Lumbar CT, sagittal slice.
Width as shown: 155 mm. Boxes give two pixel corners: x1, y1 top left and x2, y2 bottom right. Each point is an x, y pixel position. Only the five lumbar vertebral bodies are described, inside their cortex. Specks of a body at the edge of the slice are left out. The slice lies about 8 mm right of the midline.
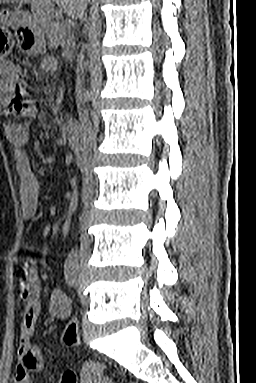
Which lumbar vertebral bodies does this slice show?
L1, L2, L3, L4 and L5.
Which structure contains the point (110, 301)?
The body of L5.
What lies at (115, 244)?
The body of L4.
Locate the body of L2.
Box x1=101 y1=108 x2=151 y2=155.